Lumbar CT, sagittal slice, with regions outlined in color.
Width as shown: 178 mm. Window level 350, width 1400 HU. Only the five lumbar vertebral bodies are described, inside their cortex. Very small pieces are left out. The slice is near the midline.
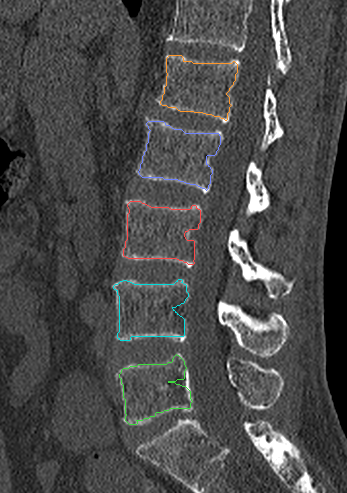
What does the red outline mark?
The body of L3. The cancellous bone of L3 measures about 100 HU.
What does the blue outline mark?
The cancellous bone of the body of L2.
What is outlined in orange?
The cancellous bone of the body of L1.
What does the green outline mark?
The cancellous bone of the body of L5. Trabecular attenuation at L5 is about 100 HU.
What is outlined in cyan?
The cancellous bone of the body of L4. The cancellous bone of L4 measures about 90 HU.